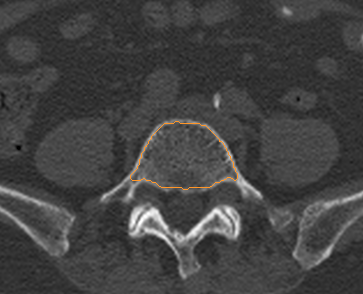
CT of the lumbar spine, transverse slice, with outlines drawn in.
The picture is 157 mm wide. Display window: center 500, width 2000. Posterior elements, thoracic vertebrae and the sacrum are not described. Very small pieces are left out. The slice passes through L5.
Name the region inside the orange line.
The body of L5. Trabecular attenuation at L5 is about 120 HU.